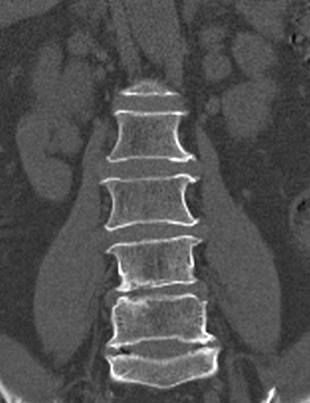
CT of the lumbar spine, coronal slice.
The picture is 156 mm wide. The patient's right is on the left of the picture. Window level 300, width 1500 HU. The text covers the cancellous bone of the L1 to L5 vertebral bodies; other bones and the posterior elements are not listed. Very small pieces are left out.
The slice shows the L1, L2, L3, L4 and L5 vertebral bodies. The cancellous bone measures about 80 HU at L2, 100 HU at L3, 120 HU at L4 and 140 HU at L5.